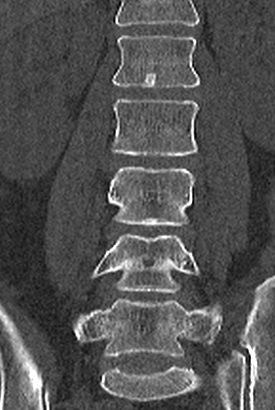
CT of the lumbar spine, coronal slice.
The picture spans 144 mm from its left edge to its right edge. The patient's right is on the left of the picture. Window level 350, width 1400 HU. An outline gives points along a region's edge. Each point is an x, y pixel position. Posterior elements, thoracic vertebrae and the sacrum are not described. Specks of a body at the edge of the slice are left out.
The slice shows the L1, L2, L3, L4 and L5 vertebral bodies.
L1 body: outline 120,38 191,39 190,66 197,85 157,87 154,75 150,85 116,84 123,66.
L2 body: outline 137,99 194,104 197,110 192,127 194,151 114,151 118,131 116,104.
The L3 body is at outline 126,168 188,172 191,201 181,210 184,223 119,219 123,206 111,199 111,188, leaving out outline 147,191 160,191 160,200 146,200 144,195.
L4 body: outline 125,238 138,238 146,242 173,238 180,244 182,249 190,255 190,265 188,267 183,263 179,267 169,261 162,266 164,273 174,286 173,290 128,289 122,286 132,267 144,271 155,269 159,265 159,262 155,258 148,256 143,256 135,264 124,263 116,267 107,265 108,255.
L5 body: outline 122,301 141,306 174,302 179,306 193,325 189,334 176,337 181,353 147,348 109,353 113,337 100,334 98,319.